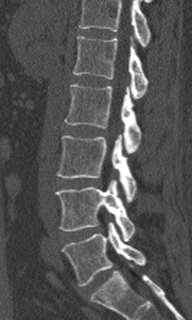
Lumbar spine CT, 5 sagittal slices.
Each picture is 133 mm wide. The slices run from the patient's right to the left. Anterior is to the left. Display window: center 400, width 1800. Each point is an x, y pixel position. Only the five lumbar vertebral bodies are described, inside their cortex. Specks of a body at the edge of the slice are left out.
Image 1, 12 mm right of the midline: body of L1 at (94, 57); body of L2 at (90, 106); body of L3 at (82, 157); body of L4 at (80, 207); body of L5 at (88, 257).
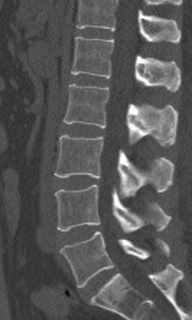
Image 2, 6 mm right of the midline: body of L1 at (92, 57); body of L2 at (86, 105); body of L3 at (80, 156); body of L4 at (75, 207); body of L5 at (86, 258).
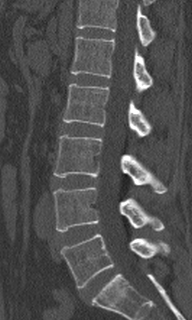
Image 3, near the midline: body of L1 at (93, 56); body of L2 at (85, 104); body of L3 at (75, 156); body of L4 at (72, 207); body of L5 at (85, 259).
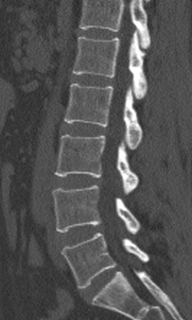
Image 4, 6 mm left of the midline: body of L1 at (97, 57); body of L2 at (87, 104); body of L3 at (77, 155); body of L4 at (73, 207); body of L5 at (86, 259).
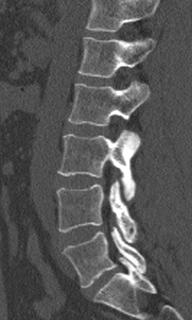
Image 5, 12 mm left of the midline: body of L1 at (101, 56); body of L2 at (95, 105); body of L3 at (87, 155); body of L4 at (77, 207); body of L5 at (90, 258).
Summary: The cancellous bone measures about 150 HU at L1, 150 HU at L2, 150 HU at L3, 140 HU at L4 and 170 HU at L5. Lordosis from the top of L1 to the bottom of L5 measures about 45°. Inside its endplates, L2 is about 23 mm high at the front, 22 mm centrally and 24 mm at the back. Heights of L1 within the cortex: about 23 mm anterior, 22 mm central, 23 mm posterior.